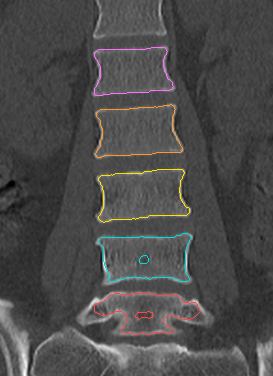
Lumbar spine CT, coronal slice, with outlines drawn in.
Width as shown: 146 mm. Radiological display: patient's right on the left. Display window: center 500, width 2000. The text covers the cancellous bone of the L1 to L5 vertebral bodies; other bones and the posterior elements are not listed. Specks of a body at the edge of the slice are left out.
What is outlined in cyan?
The cancellous bone of the body of L4.
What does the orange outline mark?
The body of L2.
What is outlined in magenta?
The cancellous bone of the body of L1. Mean attenuation inside L1: about 180 HU.
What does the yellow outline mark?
The cancellous bone of the body of L3. The cancellous bone of L3 measures about 170 HU.
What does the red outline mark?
The body of L5. Mean attenuation inside L5: about 200 HU.